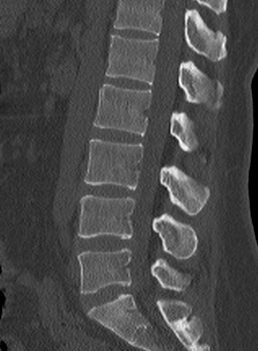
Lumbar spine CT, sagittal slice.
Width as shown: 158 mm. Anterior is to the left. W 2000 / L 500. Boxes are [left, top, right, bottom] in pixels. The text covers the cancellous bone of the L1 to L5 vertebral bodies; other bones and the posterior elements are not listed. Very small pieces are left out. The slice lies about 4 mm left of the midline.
- The slice shows the L1, L2, L3, L4 and L5 vertebral bodies.
- Trabecular attenuation: 230 HU at L1, 210 HU at L2, 220 HU at L3, 210 HU at L4 and 220 HU at L5.
- Lordosis from the top of L1 to the bottom of L5 measures about 20°.
- Heights of L4 within the cortex: about 24 mm anterior, 21 mm central, 22 mm posterior.
Position of the L1 body: box [107, 36, 157, 83].
L2 body: box [96, 84, 150, 133].
The L3 body is at box [88, 140, 141, 188].
L4 body: box [80, 197, 133, 237].
L5 body: box [79, 250, 129, 293].